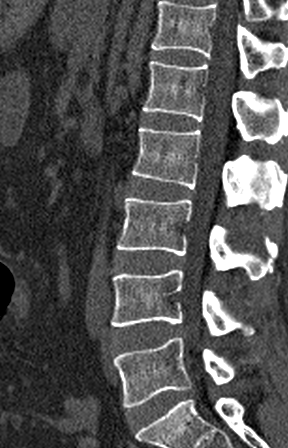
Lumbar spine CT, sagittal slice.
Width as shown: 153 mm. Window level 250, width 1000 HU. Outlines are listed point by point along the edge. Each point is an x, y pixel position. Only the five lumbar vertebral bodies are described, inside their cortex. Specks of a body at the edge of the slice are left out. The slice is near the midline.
The slice shows the L1, L2, L3, L4 and L5 vertebral bodies. Trabecular attenuation: 170 HU at L1, 190 HU at L2, 160 HU at L3, 170 HU at L4 and 170 HU at L5.
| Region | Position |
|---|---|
| L1 vertebral body | outline 155,63 206,71 203,85 196,90 201,94 200,118 183,112 146,110 154,89 |
| L2 vertebral body | outline 143,131 167,135 197,133 192,185 137,174 142,156 |
| L3 vertebral body | outline 127,201 188,203 188,217 181,230 184,251 121,248 120,242 129,218 |
| L4 vertebral body | outline 173,272 180,272 180,283 167,299 176,302 178,321 158,317 118,325 114,322 120,300 116,278 159,278 |
| L5 vertebral body | outline 173,340 180,340 178,362 184,372 186,386 166,385 148,398 126,406 123,371 116,361 128,353 158,351 |